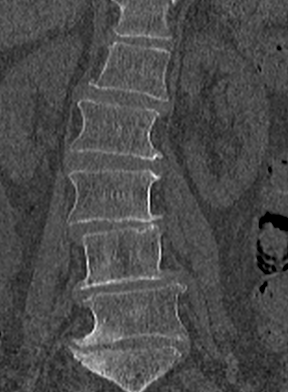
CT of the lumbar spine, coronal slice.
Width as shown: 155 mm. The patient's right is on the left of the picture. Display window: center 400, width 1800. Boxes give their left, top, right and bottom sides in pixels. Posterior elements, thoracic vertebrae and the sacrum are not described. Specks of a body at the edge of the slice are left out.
Position of the L1 body: box left=93, top=44, right=168, bottom=100.
Position of the L2 body: box left=74, top=100, right=156, bottom=157.
Position of the L3 body: box left=70, top=172, right=153, bottom=224.
The L4 body is at box left=85, top=229, right=159, bottom=285.
Position of the L5 body: box left=90, top=285, right=183, bottom=337.
- The slice shows the L1, L2, L3, L4 and L5 vertebral bodies.
- The cancellous bone measures about 100 HU at L1, 90 HU at L2, 100 HU at L3, 130 HU at L4 and 110 HU at L5.
- In the coronal plane L1 and L4 are tilted about 16° against each other.